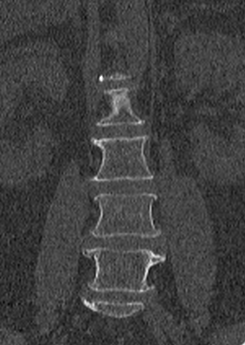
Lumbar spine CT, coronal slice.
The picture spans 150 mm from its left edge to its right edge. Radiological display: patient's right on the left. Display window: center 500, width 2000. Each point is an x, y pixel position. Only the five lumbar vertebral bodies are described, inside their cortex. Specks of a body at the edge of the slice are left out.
Lumbar vertebral bodies on this slice: L2, L3, L4 and L5. The cancellous bone measures about 90 HU at L3, 120 HU at L4 and 90 HU at L5.
{"body of L2": "(123, 117)", "body of L3": "(124, 159)", "body of L4": "(121, 214)", "body of L5": "(118, 269)"}